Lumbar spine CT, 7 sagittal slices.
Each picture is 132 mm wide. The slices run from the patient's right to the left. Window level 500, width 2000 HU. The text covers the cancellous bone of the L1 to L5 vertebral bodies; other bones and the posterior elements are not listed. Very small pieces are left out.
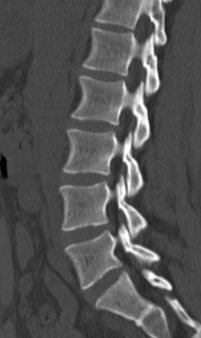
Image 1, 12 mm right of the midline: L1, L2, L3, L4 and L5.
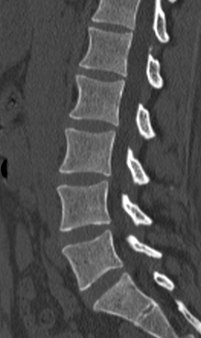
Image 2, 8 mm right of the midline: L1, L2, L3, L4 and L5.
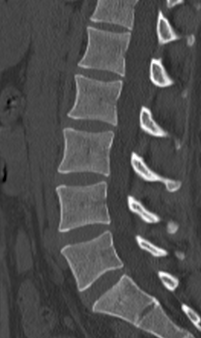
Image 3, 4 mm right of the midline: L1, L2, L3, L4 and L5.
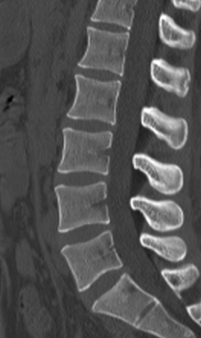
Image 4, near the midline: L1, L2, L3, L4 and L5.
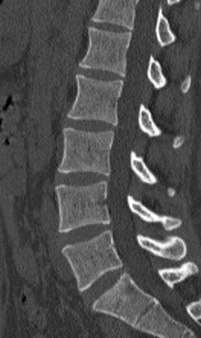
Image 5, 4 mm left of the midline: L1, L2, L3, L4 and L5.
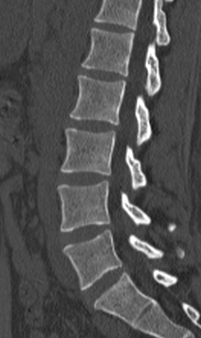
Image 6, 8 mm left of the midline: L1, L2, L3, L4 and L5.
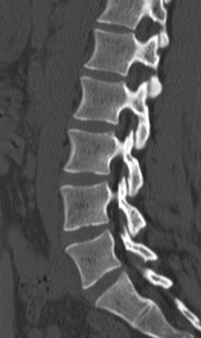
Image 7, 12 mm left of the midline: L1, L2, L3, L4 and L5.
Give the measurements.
Summary: Trabecular attenuation: 250 HU at L1, 260 HU at L2, 270 HU at L3, 270 HU at L4 and 270 HU at L5. Lordosis from the top of L1 to the bottom of L5 measures about 40°. Heights of L2 within the cortex: about 28 mm anterior, 26 mm central, 28 mm posterior. Heights of L5 within the cortex: about 29 mm anterior, 21 mm central, 24 mm posterior.